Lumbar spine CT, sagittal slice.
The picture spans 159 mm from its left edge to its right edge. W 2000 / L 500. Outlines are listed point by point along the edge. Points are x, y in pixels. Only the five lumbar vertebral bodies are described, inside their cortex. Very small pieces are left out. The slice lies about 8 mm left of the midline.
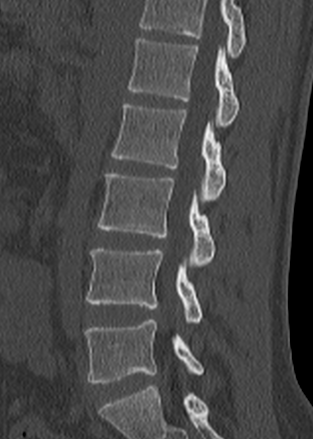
Position of the L1 body: outline 139,41 165,47 195,47 186,98 131,87.
Position of the L2 body: outline 128,107 183,113 175,164 115,156.
Position of the L3 body: outline 117,177 169,183 163,234 102,224 109,181.
Position of the L4 body: outline 94,253 160,255 151,288 153,303 88,300 96,271.
L5 body: outline 148,323 155,324 151,338 152,367 125,367 123,375 103,381 90,378 93,368 89,331 142,331.
- Lumbar vertebral bodies on this slice: L1, L2, L3, L4 and L5.
- Trabecular attenuation: 200 HU at L1, 210 HU at L2, 200 HU at L3, 190 HU at L4 and 200 HU at L5.